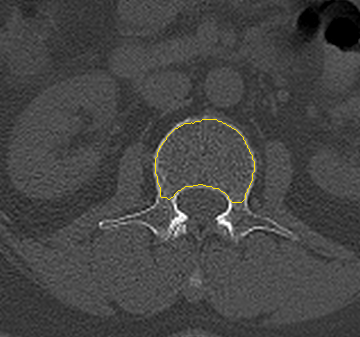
Lumbar CT, axial slice, with colored outlines.
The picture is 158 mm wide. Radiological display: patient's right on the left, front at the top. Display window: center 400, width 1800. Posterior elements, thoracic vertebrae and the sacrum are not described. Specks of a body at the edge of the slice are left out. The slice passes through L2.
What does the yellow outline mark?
The L2 body.